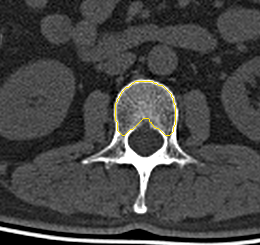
Lumbar spine CT, transverse slice, with outlines drawn in.
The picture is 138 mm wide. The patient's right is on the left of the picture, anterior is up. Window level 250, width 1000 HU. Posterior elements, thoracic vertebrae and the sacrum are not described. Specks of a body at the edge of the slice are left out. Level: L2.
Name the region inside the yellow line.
The L2 body.